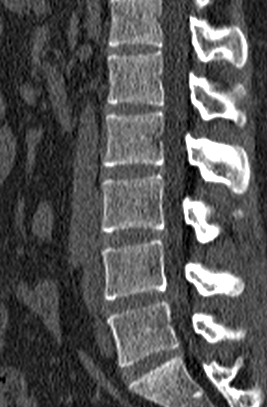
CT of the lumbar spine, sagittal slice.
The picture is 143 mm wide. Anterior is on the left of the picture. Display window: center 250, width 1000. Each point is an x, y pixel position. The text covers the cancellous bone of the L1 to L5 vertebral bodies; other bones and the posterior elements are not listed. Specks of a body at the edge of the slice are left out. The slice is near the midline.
The slice shows the L1, L2, L3, L4 and L5 vertebral bodies. Trabecular attenuation: 220 HU at L1, 210 HU at L2, 180 HU at L3, 180 HU at L4 and 190 HU at L5. Lordosis from the top of L1 to the bottom of L5 measures about 15°. Heights of L1 within the cortex: about 24 mm anterior, 24 mm central, 28 mm posterior.
L1 vertebral body: (133, 79).
Position of the L2 vertebral body: (130, 136).
Position of the L3 vertebral body: (129, 203).
L4 vertebral body: (128, 268).
L5 vertebral body: (139, 331).